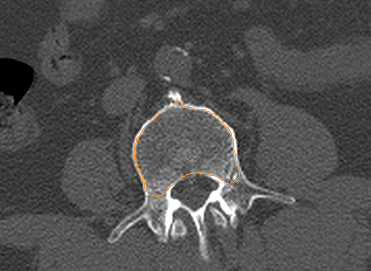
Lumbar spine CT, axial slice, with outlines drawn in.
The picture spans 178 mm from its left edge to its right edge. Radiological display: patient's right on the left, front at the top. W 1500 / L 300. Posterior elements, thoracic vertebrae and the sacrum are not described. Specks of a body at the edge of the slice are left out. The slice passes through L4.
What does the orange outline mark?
The cancellous bone of the L4 vertebral body.